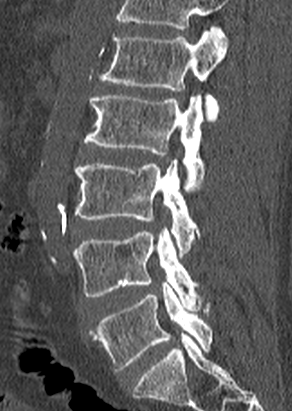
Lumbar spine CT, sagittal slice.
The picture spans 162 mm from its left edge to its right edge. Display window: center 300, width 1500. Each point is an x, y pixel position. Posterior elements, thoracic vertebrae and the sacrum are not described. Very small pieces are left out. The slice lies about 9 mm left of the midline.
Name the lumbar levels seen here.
L1, L2, L3, L4 and L5.
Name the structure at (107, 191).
The L3 vertebral body.
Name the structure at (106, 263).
The L4 vertebral body.
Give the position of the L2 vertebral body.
(126, 122).
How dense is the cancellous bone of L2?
Trabecular attenuation at L2 is about 170 HU.